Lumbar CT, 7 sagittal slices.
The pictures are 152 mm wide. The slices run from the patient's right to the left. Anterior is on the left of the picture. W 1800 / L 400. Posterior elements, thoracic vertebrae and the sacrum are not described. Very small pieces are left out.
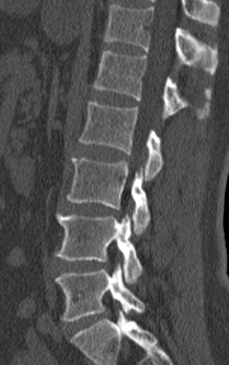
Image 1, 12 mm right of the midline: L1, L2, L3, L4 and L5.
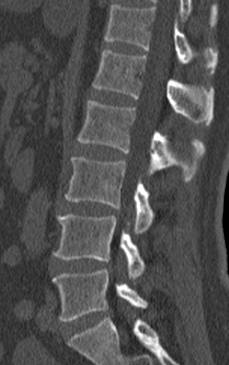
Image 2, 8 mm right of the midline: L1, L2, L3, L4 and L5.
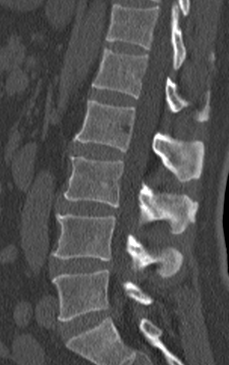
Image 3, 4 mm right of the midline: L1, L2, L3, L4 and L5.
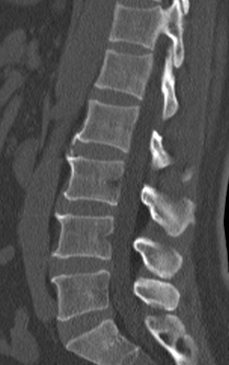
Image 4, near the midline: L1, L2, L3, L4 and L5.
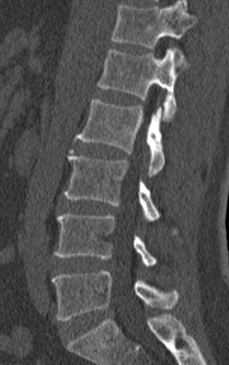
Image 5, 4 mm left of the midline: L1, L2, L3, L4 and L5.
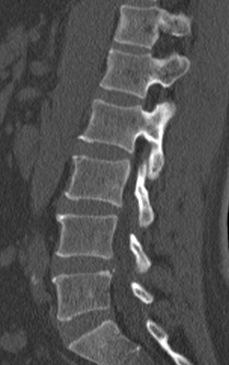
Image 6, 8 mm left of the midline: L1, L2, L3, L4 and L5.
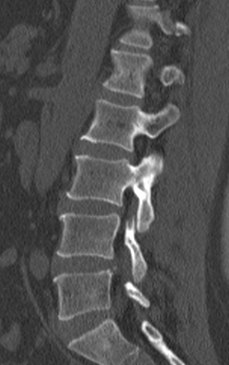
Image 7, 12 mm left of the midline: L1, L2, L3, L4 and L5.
Trabecular attenuation: 180 HU at L1, 170 HU at L2, 160 HU at L3, 150 HU at L4 and 160 HU at L5. Lordosis from the top of L1 to the bottom of L5 measures about 25°. Heights of L1 within the cortex: about 25 mm anterior, 23 mm central, 26 mm posterior. Inside its endplates, L4 is about 27 mm high at the front, 24 mm centrally and 26 mm at the back.